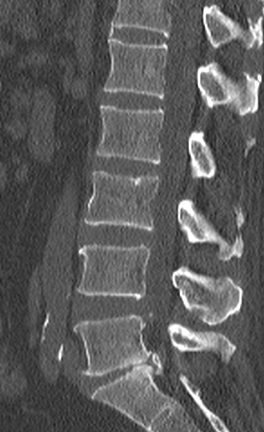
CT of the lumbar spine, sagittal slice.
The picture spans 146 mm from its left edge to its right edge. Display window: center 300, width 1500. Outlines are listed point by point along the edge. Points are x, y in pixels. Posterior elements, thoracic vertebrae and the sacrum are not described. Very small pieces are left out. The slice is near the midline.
The slice cuts through L1, L2, L3, L4 and L5. Lordosis from the top of L1 to the bottom of L5 measures about 20°.
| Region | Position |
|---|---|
| body of L1 | outline (111, 40) (122, 45) (166, 47) (164, 65) (158, 70) (162, 95) (106, 89) (113, 73) |
| body of L2 | outline (103, 107) (116, 111) (160, 111) (162, 117) (157, 134) (159, 159) (101, 155) (99, 150) (105, 132) |
| body of L3 | outline (95, 173) (131, 178) (137, 184) (145, 176) (155, 178) (153, 198) (147, 203) (151, 226) (87, 222) (95, 197) |
| body of L4 | outline (86, 247) (145, 247) (148, 254) (142, 272) (142, 293) (81, 292) |
| body of L5 | outline (133, 317) (141, 321) (145, 357) (90, 375) (90, 357) (80, 324) |